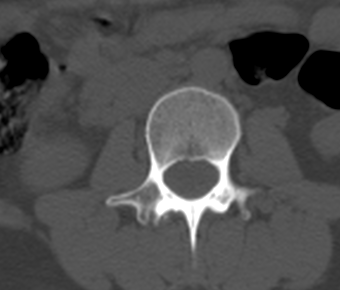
CT of the lumbar spine, axial slice.
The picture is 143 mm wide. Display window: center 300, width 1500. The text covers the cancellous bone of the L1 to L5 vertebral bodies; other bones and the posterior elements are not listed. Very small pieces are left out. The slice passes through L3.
The slice cuts through the L3 vertebral body. Here it is about 38 mm across and 33 mm from front to back. Trabecular attenuation at L3 is about 230 HU.